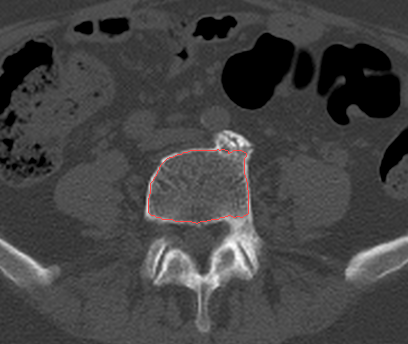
CT of the lumbar spine, transverse slice, with regions outlined in color.
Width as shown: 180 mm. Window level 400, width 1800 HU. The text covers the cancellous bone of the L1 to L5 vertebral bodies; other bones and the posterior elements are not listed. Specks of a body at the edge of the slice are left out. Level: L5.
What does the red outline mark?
The cancellous bone of the L5 vertebral body.